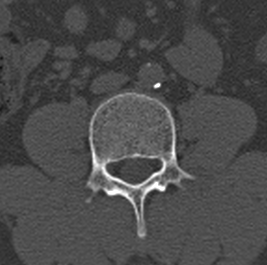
Lumbar CT, transverse slice.
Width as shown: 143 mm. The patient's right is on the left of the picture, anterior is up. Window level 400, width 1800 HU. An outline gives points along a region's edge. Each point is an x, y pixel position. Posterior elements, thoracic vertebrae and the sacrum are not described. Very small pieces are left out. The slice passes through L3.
Findings: The slice cuts through the L3 vertebral body. Here it is about 43 mm across and 37 mm from front to back. Mean attenuation inside L3: about 170 HU.
The L3 vertebral body is at outline 126,94 156,100 167,110 173,129 169,158 128,154 101,163 96,159 94,116 110,100.